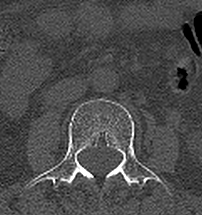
Lumbar CT, three planes.
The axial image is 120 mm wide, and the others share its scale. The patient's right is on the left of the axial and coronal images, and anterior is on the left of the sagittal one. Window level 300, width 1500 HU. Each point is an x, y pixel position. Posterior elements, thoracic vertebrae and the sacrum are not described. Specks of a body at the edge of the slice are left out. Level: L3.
Image 1, axial: L3 vertebral body at (91, 119).
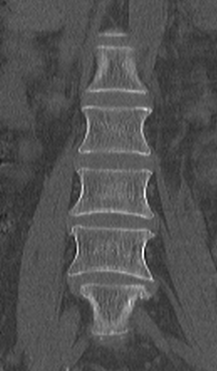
Image 2, coronal: L1 vertebral body at (115, 75); L2 vertebral body at (110, 129); L3 vertebral body at (123, 191); L4 vertebral body at (121, 249); L5 vertebral body at (111, 301).
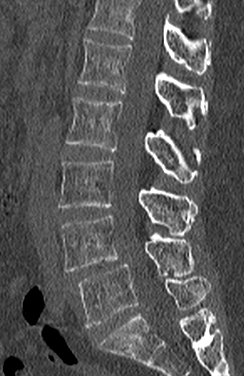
Image 3, sagittal: L1 vertebral body at (103, 62); L2 vertebral body at (91, 121); L3 vertebral body at (80, 188); L4 vertebral body at (83, 243); L5 vertebral body at (104, 293).
Summary: Trabecular attenuation: 130 HU at L1, 120 HU at L2, 120 HU at L3, 120 HU at L4 and 140 HU at L5. The angle between the upper endplate of L1 and the lower endplate of L5 is about 35°. Heights of L5 within the cortex: about 26 mm anterior, 23 mm central, 25 mm posterior. Inside its endplates, L3 is about 27 mm high at the front, 24 mm centrally and 26 mm at the back.